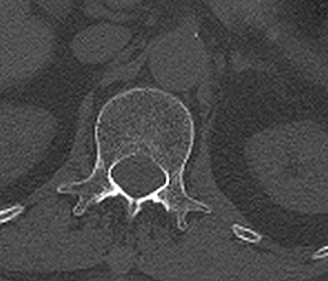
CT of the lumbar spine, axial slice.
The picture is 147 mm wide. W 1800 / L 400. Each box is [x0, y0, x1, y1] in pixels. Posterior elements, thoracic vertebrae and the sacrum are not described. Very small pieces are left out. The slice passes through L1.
The slice cuts through the L1 vertebral body. It measures about 42 mm across and 38 mm from front to back on this slice. Trabecular attenuation at L1 is about 70 HU.
Position of the L1 body: box [97, 91, 191, 175].